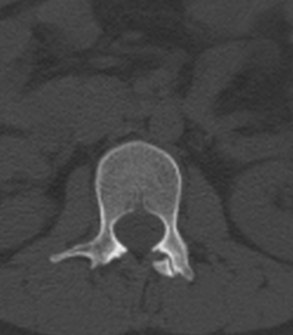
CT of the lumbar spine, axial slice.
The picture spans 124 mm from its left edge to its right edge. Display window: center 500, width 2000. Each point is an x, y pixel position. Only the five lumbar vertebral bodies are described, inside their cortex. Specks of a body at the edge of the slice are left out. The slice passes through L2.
The L2 vertebral body is shown. It measures about 34 mm across and 34 mm from front to back on this slice.
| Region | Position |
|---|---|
| L2 vertebral body | (135, 176) |